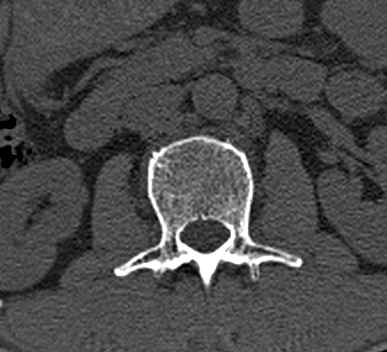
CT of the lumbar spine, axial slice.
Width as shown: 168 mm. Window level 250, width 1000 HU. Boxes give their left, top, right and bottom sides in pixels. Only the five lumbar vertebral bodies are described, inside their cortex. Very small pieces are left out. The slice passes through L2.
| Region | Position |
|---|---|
| body of L2 | box left=151, top=139, right=250, bottom=232 |
The L2 vertebral body is shown. The cancellous bone of L2 covers about 13.2 cm² here.